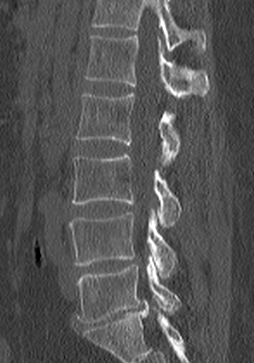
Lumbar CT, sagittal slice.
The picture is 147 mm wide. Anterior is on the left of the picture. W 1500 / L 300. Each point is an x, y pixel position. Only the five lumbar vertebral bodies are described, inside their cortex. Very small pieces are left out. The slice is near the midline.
The L1 body is at (112, 60).
Position of the L2 body: (102, 118).
L3 body: (95, 179).
Position of the L4 body: (109, 238).
Position of the L5 body: (102, 294).
- The slice shows the L1, L2, L3, L4 and L5 vertebral bodies.
- The cancellous bone measures about 100 HU at L1, 90 HU at L2, 90 HU at L3, 100 HU at L4 and 120 HU at L5.
- Lordosis from the top of L1 to the bottom of L5 measures about 20°.